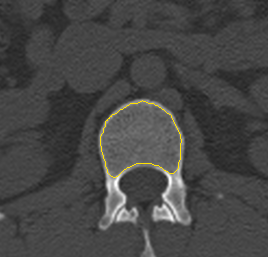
Lumbar CT, transverse slice, with outlines drawn in.
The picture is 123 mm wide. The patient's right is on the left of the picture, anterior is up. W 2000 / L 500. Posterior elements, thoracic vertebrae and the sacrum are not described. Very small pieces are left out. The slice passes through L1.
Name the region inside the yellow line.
The L1 vertebral body. The cancellous bone of L1 measures about 260 HU.